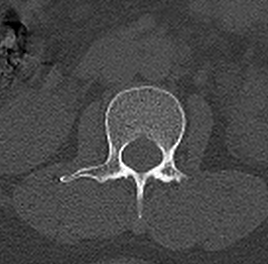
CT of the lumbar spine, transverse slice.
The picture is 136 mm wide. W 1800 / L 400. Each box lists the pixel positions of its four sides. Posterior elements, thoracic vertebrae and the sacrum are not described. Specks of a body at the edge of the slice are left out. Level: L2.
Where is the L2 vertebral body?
Box left=107, top=88, right=183, bottom=152.
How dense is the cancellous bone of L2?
The cancellous bone of L2 measures about 180 HU.